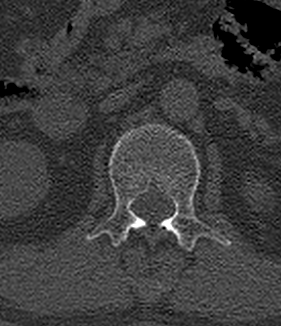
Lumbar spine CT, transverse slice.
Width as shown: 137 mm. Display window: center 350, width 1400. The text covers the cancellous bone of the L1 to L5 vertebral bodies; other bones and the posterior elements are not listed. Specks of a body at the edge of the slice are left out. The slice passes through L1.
- The slice cuts through the L1 vertebral body.
- Cross-sectional area of the cancellous bone of L1: about 11.9 cm².